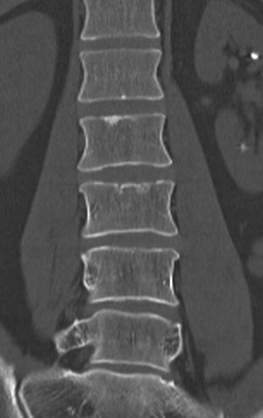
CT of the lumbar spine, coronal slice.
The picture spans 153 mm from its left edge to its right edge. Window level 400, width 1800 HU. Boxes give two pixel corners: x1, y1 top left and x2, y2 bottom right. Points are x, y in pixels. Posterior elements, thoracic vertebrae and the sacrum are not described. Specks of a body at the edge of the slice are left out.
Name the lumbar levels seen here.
L1, L2, L3, L4 and L5.
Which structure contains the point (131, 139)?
The L2 vertebral body.
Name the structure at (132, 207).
The L3 vertebral body.
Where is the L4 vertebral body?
Box x1=86 y1=248 x2=177 y2=305.
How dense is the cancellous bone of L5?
The cancellous bone of L5 measures about 140 HU.